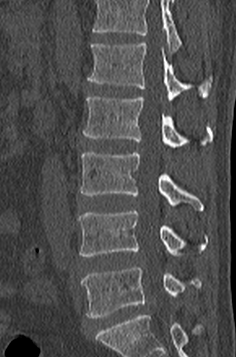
Lumbar CT, sagittal slice.
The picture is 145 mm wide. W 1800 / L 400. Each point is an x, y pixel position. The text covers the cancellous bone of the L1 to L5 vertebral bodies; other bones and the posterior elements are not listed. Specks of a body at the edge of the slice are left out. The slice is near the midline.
The body of L1 is at (120, 65).
Body of L2: (111, 117).
Body of L3: (102, 174).
Body of L4: (101, 233).
The body of L5 is at (107, 292).
- The slice cuts through L1, L2, L3, L4 and L5.
- Lordosis from the top of L1 to the bottom of L5 measures about 20°.